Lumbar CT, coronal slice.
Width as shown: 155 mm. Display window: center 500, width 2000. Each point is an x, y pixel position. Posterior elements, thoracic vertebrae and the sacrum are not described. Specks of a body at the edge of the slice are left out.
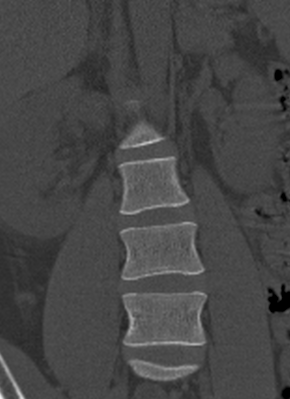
The slice shows the L2, L3, L4 and L5 vertebral bodies.
{"L2 body": "(145, 135)", "L3 body": "(148, 184)", "L4 body": "(167, 248)", "L5 body": "(154, 319)"}